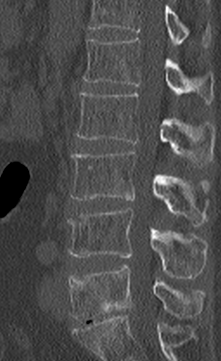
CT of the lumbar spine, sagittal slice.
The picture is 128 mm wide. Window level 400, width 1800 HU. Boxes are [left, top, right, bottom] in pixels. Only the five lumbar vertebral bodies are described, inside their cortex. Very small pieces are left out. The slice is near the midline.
The L1 vertebral body is at box [85, 41, 138, 85].
Position of the L2 vertebral body: box [79, 95, 137, 142].
The L3 vertebral body is at box [74, 154, 133, 200].
L4 vertebral body: box [71, 209, 131, 256].
Position of the L5 vertebral body: box [71, 268, 129, 319].
Findings: The slice shows the L1, L2, L3, L4 and L5 vertebral bodies. Lordosis from the top of L1 to the bottom of L5 measures about 15°. Inside its endplates, L3 is about 25 mm high at the front, 22 mm centrally and 27 mm at the back.